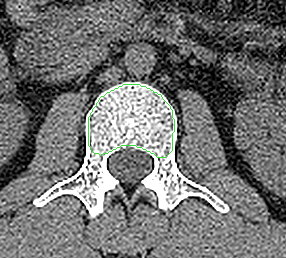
Lumbar spine CT, axial slice, with outlines drawn in.
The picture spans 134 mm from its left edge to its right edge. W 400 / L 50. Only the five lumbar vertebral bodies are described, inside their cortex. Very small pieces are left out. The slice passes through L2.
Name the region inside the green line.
The cancellous bone of the body of L2. Trabecular attenuation at L2 is about 180 HU.